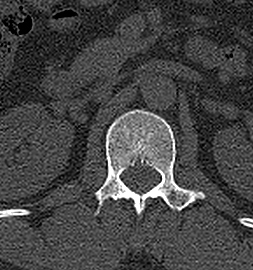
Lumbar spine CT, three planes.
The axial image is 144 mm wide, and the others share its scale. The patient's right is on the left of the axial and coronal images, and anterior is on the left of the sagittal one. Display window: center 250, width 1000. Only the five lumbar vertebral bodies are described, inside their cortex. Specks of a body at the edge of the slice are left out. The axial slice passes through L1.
Image 1, axial: L1, about 260 HU.
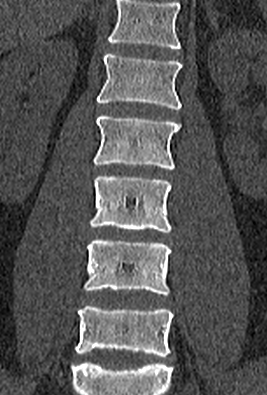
Image 2, coronal: L1, L2, L3, L4 and L5.
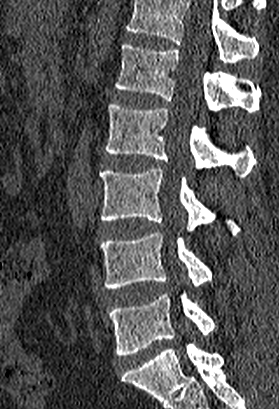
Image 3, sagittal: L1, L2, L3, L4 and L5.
- The cancellous bone measures about 240 HU at L1, 250 HU at L2, 240 HU at L3, 240 HU at L4 and 240 HU at L5.
- Lordosis from the top of L1 to the bottom of L5 measures about 20°.
- Inside its endplates, L4 is about 25 mm high at the front, 22 mm centrally and 26 mm at the back.
- Inside its endplates, L3 is about 27 mm high at the front, 22 mm centrally and 28 mm at the back.